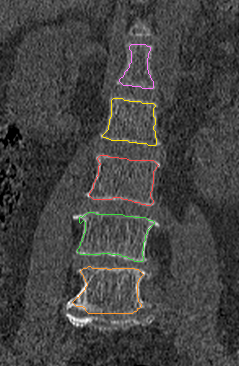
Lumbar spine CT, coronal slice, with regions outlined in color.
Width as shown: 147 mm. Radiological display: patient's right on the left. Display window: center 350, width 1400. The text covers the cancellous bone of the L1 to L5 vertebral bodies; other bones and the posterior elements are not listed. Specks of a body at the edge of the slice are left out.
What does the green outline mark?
The cancellous bone of the L4 body.
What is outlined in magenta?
The cancellous bone of the L1 body.
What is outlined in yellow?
The L2 body.
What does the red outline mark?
The L3 body. The cancellous bone of L3 measures about 100 HU.
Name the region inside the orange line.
The cancellous bone of the L5 body.